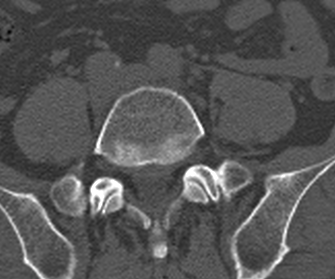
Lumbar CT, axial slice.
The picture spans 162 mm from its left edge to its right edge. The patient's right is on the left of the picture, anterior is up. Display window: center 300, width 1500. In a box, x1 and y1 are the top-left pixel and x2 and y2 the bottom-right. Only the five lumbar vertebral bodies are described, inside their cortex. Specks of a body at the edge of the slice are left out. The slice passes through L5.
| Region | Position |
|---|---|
| body of L5 | box x1=99 y1=90 x2=200 y2=161 |
The L5 vertebral body is shown. The cancellous bone of L5 covers about 12.2 cm² here. Trabecular attenuation at L5 is about 120 HU.